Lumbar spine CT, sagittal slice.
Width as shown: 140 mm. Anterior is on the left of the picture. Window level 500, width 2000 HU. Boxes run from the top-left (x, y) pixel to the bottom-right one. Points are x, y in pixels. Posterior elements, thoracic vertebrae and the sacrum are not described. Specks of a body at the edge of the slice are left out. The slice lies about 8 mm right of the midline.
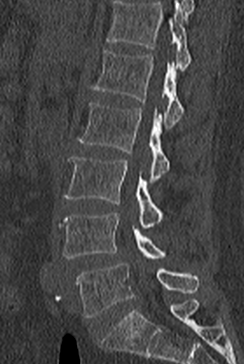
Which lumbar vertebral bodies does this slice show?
L1, L2, L3, L4 and L5.
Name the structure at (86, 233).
The L4 vertebral body.
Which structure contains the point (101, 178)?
The L3 vertebral body.
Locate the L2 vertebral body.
Box (82, 104) to (140, 152).
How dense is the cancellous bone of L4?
The cancellous bone of L4 measures about 130 HU.